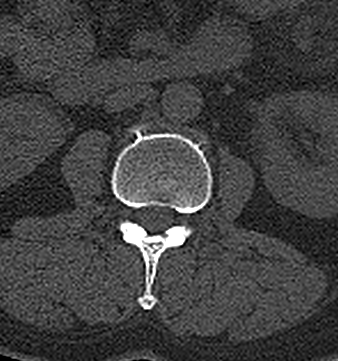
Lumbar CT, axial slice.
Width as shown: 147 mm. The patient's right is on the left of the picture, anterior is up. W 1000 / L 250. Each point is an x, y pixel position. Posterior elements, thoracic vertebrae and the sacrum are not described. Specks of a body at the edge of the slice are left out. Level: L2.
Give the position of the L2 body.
(167, 169).
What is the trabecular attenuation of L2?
Mean attenuation inside L2: about 140 HU.